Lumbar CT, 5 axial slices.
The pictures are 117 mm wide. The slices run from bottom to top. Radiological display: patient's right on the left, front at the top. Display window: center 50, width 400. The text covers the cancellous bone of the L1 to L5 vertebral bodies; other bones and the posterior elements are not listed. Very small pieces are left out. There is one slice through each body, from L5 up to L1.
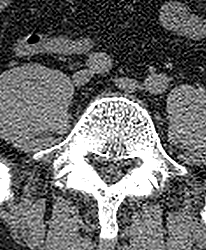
Image 1, axial: L5, about 170 HU.
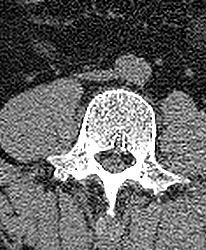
Image 2, axial: L4, about 160 HU.
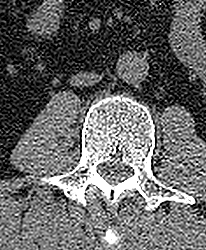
Image 3, axial: L3, about 130 HU.
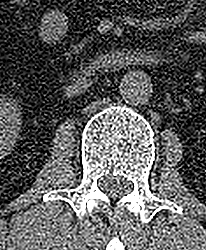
Image 4, axial: L2, about 120 HU.
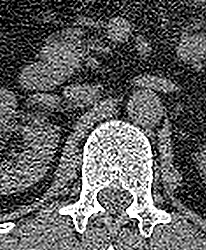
Image 5, axial: L1, about 130 HU.
The cancellous bone measures about 140 HU at L1, 130 HU at L2, 130 HU at L3, 150 HU at L4 and 160 HU at L5.